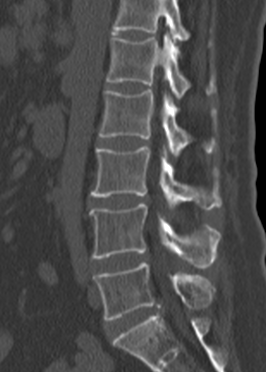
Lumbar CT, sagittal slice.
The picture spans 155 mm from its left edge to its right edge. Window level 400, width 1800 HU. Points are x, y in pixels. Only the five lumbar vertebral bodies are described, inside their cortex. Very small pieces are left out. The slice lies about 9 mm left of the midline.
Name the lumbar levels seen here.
L1, L2, L3, L4 and L5.
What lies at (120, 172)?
The L3 body.
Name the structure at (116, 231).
The L4 body.
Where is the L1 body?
(133, 61).
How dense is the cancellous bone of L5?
Trabecular attenuation at L5 is about 130 HU.